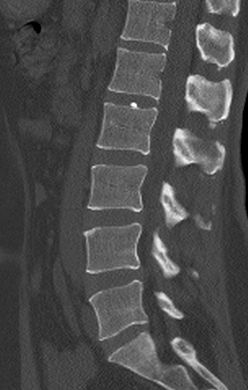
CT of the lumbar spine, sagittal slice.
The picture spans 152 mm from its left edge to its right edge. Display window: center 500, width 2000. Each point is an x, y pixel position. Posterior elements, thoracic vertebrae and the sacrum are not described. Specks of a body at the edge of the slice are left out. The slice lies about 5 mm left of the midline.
The slice cuts through L1, L2, L3, L4 and L5. The angle between the upper endplate of L1 and the lower endplate of L5 is about 30°. Heights of L1 within the cortex: about 27 mm anterior, 24 mm central, 26 mm posterior.
{"L1 vertebral body": "(135, 73)", "L2 vertebral body": "(124, 128)", "L3 vertebral body": "(113, 187)", "L4 vertebral body": "(108, 247)", "L5 vertebral body": "(116, 308)"}